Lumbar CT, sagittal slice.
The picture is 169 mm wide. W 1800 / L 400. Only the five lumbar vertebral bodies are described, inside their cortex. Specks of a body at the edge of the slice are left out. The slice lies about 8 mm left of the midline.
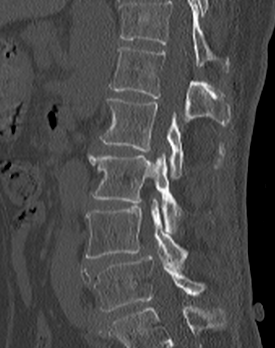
- The slice cuts through L1, L2, L3, L4 and L5.
- The cancellous bone measures about 110 HU at L1, 90 HU at L2, 100 HU at L3, 80 HU at L4 and 100 HU at L5.